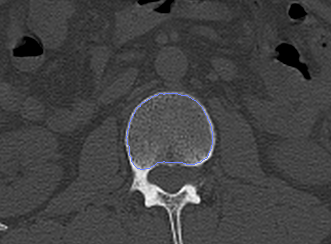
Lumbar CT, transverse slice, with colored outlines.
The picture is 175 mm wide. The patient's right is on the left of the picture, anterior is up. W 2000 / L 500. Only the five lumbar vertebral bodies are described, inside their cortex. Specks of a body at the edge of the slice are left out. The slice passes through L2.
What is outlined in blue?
The cancellous bone of the body of L2.